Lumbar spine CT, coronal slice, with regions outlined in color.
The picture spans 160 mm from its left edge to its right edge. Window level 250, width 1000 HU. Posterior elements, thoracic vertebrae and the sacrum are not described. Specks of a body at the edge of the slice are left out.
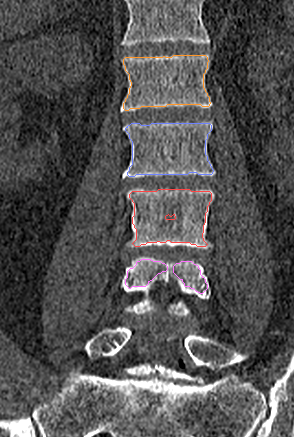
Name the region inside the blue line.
The cancellous bone of the L2 vertebral body.
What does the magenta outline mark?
The cancellous bone of the L4 vertebral body.
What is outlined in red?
The cancellous bone of the L3 vertebral body.
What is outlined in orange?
The L1 vertebral body.